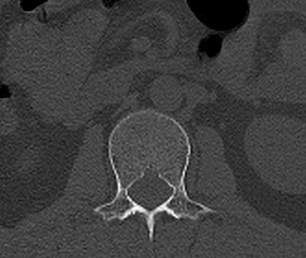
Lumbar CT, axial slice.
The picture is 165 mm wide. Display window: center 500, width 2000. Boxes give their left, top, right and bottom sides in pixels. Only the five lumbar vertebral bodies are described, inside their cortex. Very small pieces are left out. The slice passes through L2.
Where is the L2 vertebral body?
Box left=111, top=112, right=189, bottom=188.
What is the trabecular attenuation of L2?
The cancellous bone of L2 measures about 130 HU.